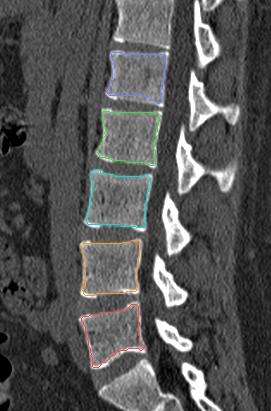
Lumbar spine CT, sagittal slice, with colored outlines.
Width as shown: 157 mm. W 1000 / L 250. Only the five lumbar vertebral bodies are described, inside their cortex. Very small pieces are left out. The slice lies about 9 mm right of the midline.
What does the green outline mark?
The cancellous bone of the L2 vertebral body. Trabecular attenuation at L2 is about 210 HU.
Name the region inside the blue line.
The L1 vertebral body. Mean attenuation inside L1: about 190 HU.
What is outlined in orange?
The L4 vertebral body.
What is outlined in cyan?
The L3 vertebral body. Mean attenuation inside L3: about 180 HU.
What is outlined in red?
The L5 vertebral body.